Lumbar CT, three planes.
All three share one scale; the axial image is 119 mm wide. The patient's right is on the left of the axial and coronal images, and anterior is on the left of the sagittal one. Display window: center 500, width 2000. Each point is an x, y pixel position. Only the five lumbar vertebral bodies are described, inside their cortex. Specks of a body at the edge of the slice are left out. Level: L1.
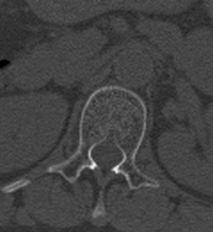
Image 1, axial: L1 vertebral body at (116, 113).
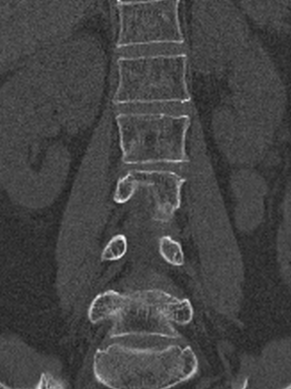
Image 2, coronal: L1 vertebral body at (152, 78); L2 vertebral body at (134, 128); L3 vertebral body at (166, 183); L4 vertebral body at (169, 249); L5 vertebral body at (153, 324).
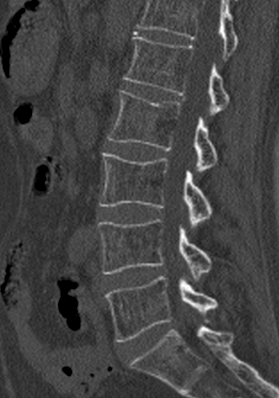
Image 3, sagittal: L1 vertebral body at (156, 64); L2 vertebral body at (138, 122); L3 vertebral body at (125, 181); L4 vertebral body at (138, 245); L5 vertebral body at (135, 309).
Trabecular attenuation: 80 HU at L1, 70 HU at L2, 50 HU at L3, 60 HU at L4 and 60 HU at L5. Lordosis from the top of L1 to the bottom of L5 measures about 40°. Inside its endplates, L4 is about 28 mm high at the front, 21 mm centrally and 23 mm at the back. Heights of L5 within the cortex: about 28 mm anterior, 21 mm central, 22 mm posterior.